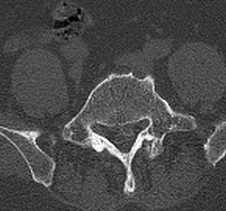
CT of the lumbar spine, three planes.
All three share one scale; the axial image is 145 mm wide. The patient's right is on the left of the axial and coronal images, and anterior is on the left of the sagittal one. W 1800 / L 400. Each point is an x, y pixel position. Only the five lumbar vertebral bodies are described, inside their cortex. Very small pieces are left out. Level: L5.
Image 1, axial: L5 vertebral body at (120, 99).
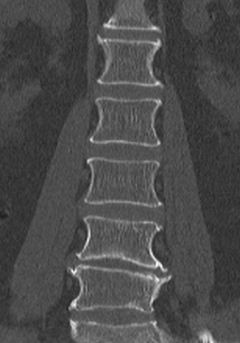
Image 2, coronal: L1 vertebral body at (128, 63); L2 vertebral body at (130, 121); L3 vertebral body at (113, 181); L4 vertebral body at (107, 237); L5 vertebral body at (100, 288).
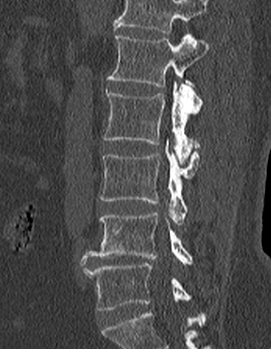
Image 3, sagittal: L1 vertebral body at (146, 61); L2 vertebral body at (135, 118); L3 vertebral body at (126, 178); L4 vertebral body at (133, 234); L5 vertebral body at (118, 285).
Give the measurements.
Trabecular attenuation: 110 HU at L1, 100 HU at L2, 90 HU at L3, 110 HU at L4 and 100 HU at L5. Lordosis from the top of L1 to the bottom of L5 measures about 10°. Heights of L1 within the cortex: about 28 mm anterior, 25 mm central, 28 mm posterior. Inside its endplates, L4 is about 25 mm high at the front, 22 mm centrally and 26 mm at the back.